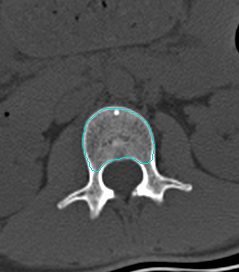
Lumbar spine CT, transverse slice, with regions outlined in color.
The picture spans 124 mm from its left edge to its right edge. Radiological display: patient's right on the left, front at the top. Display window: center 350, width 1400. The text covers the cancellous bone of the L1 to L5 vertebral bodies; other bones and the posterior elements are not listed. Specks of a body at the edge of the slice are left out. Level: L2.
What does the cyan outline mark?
The cancellous bone of the L2 vertebral body.